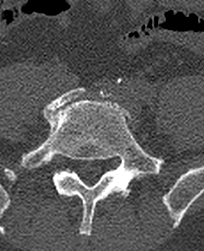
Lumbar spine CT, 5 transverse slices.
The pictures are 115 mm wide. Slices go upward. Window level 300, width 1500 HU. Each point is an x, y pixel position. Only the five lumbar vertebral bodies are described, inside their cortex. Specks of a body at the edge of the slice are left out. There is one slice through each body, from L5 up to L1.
Image 1, axial: L5 vertebral body at (89, 130).
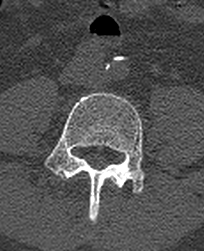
Image 2, axial: L4 vertebral body at (102, 118).
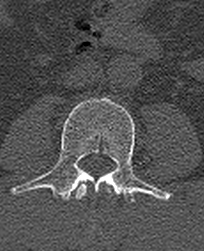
Image 3, axial: L3 vertebral body at (94, 124).
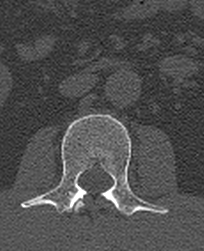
Image 4, axial: L2 vertebral body at (100, 137).
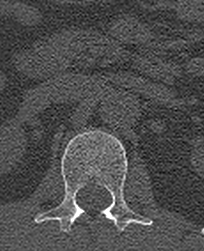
Image 5, axial: L1 vertebral body at (96, 157).
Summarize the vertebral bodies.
The cancellous bone measures about 160 HU at L1, 170 HU at L2, 170 HU at L3, 180 HU at L4 and 210 HU at L5.